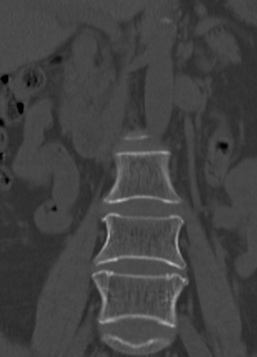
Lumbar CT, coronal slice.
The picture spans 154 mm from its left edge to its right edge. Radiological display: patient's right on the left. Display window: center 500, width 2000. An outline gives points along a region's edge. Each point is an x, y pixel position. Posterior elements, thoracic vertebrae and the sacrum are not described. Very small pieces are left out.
- The slice cuts through L3, L4 and L5.
- The cancellous bone measures about 60 HU at L3, 60 HU at L4 and 70 HU at L5.
Position of the L3 body: outline (153, 153) (163, 155) (165, 178) (178, 201) (152, 196) (109, 201) (121, 175) (121, 157).
Position of the L4 body: outline (109, 216) (155, 220) (179, 218) (181, 224) (176, 235) (176, 248) (183, 266) (162, 258) (146, 256) (119, 256) (98, 261) (110, 237) (107, 220).
The L5 body is at outline (100, 272) (147, 278) (178, 275) (183, 283) (172, 304) (174, 322) (170, 324) (147, 314) (126, 314) (103, 321) (105, 298) (95, 279).